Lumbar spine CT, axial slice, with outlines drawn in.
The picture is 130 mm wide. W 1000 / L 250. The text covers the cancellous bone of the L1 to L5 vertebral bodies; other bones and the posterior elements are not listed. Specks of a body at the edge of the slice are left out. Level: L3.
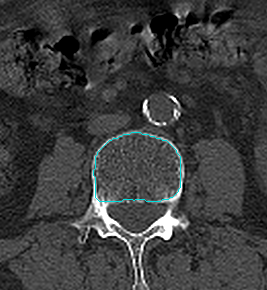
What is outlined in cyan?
The cancellous bone of the body of L3. Trabecular attenuation at L3 is about 40 HU.